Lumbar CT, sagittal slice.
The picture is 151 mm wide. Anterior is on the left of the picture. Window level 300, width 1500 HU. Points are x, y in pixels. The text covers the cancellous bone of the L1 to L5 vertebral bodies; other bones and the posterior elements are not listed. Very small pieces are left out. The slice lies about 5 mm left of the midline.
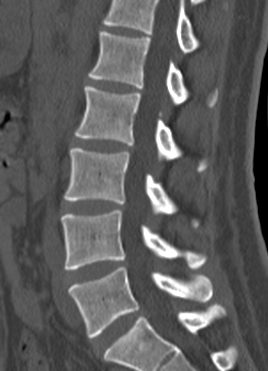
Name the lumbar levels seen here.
L1, L2, L3, L4 and L5.
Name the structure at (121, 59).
The body of L1.
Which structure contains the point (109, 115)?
The body of L2.
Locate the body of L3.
(95, 175).
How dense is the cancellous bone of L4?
Trabecular attenuation at L4 is about 270 HU.
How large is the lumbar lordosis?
Lordosis from the top of L1 to the bottom of L5 measures about 40°.